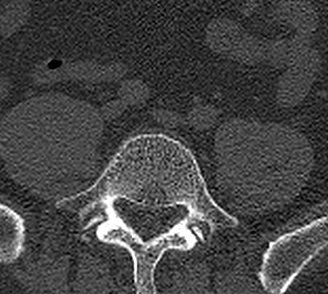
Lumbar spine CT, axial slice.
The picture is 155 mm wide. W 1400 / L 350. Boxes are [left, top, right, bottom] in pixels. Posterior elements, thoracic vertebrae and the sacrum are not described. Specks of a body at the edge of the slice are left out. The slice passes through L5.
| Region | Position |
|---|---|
| L5 vertebral body | box [98, 136, 208, 206] |
The slice cuts through the L5 vertebral body. It measures about 52 mm across and 33 mm from front to back on this slice. Mean attenuation inside L5: about 170 HU.